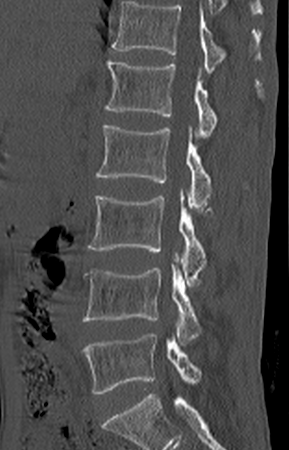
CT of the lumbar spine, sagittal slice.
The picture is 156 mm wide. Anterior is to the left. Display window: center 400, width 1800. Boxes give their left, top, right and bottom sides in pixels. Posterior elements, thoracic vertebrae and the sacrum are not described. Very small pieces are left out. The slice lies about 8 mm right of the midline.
The slice cuts through L1, L2, L3, L4 and L5. The cancellous bone measures about 100 HU at L1, 110 HU at L2, 70 HU at L3, 70 HU at L4 and 100 HU at L5.
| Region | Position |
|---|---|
| L1 body | box left=109, top=64, right=172, bottom=114 |
| L2 body | box left=99, top=127, right=168, bottom=180 |
| L3 body | box left=91, top=199, right=162, bottom=250 |
| L4 body | box left=88, top=270, right=159, bottom=320 |
| L5 body | box left=87, top=336, right=153, bottom=392 |